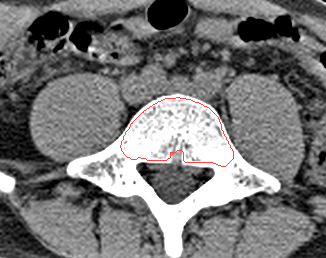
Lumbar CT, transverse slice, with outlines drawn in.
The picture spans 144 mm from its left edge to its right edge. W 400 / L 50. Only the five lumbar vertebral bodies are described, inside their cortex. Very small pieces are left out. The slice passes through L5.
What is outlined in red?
The L5 body.